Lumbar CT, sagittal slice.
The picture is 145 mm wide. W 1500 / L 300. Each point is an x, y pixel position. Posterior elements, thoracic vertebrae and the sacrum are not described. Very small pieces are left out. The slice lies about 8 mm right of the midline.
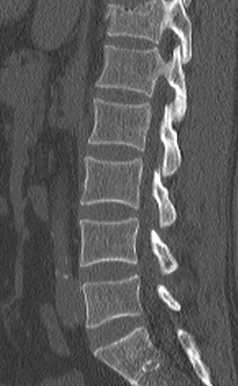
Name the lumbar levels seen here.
L1, L2, L3, L4 and L5.
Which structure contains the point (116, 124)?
The L2 body.
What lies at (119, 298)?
The L5 body.
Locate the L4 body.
(101, 240).
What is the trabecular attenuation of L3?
The cancellous bone of L3 measures about 140 HU.